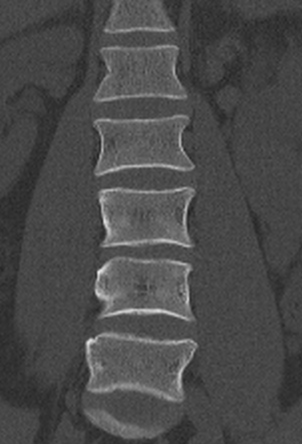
Lumbar spine CT, coronal slice.
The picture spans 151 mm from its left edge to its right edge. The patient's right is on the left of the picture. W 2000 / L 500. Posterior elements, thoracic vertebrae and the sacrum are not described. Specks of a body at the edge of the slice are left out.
Findings: The slice shows the L1, L2, L3, L4 and L5 vertebral bodies. Trabecular attenuation: 200 HU at L1, 200 HU at L2, 250 HU at L3, 280 HU at L4 and 200 HU at L5.